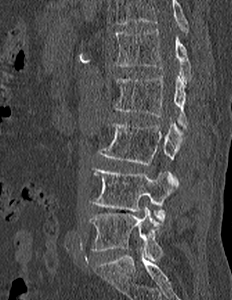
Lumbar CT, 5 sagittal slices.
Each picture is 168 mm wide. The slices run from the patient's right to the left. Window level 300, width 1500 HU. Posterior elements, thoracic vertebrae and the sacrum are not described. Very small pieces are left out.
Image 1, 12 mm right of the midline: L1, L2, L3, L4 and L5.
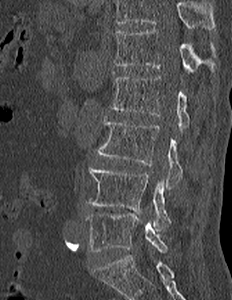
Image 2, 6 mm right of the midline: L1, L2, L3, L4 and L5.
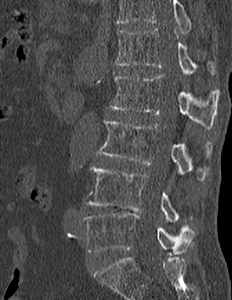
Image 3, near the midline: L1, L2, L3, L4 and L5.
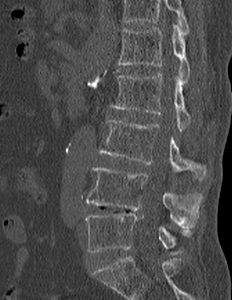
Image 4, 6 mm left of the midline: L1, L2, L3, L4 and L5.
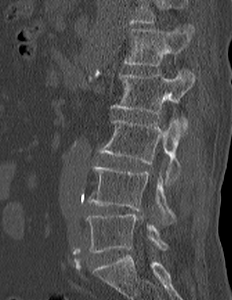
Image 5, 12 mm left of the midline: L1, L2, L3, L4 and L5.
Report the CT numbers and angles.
Summary: The cancellous bone measures about 50 HU at L1, 40 HU at L2, 40 HU at L3, 40 HU at L4 and 40 HU at L5. The angle from the top of L1 to the bottom of L5 measures less than 10°. Inside its endplates, L3 is about 22 mm high at the front, 22 mm centrally and 28 mm at the back. Heights of L4 within the cortex: about 24 mm anterior, 22 mm central, 24 mm posterior.